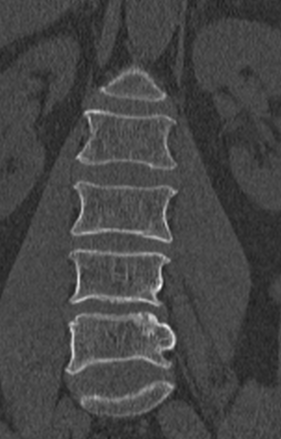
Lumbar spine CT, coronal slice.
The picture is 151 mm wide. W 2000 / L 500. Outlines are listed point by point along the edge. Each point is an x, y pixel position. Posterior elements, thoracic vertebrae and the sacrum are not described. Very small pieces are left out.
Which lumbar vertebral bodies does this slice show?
L1, L2, L3, L4 and L5.
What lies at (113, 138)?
The L2 body.
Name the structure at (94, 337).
The L5 body.
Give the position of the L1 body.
Outline 128,74 143,74 163,96 155,100 149,100 147,98 113,96 104,91 108,85 111,85.